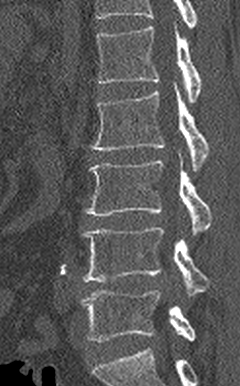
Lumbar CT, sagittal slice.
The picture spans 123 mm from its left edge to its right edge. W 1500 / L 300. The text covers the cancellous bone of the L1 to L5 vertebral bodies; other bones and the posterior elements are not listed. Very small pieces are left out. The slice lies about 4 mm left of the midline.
Findings: Lumbar vertebral bodies on this slice: L1, L2, L3, L4 and L5. Trabecular attenuation: 120 HU at L1, 130 HU at L2, 100 HU at L3, 100 HU at L4 and 110 HU at L5. The angle from the top of L1 to the bottom of L5 measures less than 10°. Heights of L3 within the cortex: about 25 mm anterior, 22 mm central, 24 mm posterior.